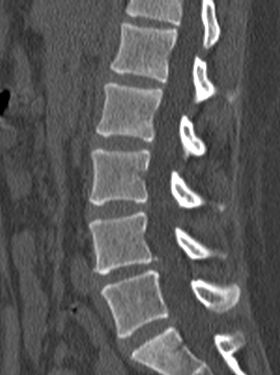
CT of the lumbar spine, sagittal slice.
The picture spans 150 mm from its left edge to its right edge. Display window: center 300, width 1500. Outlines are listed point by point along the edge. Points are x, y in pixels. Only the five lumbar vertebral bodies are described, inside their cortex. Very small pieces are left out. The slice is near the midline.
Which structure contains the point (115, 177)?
The L3 body.
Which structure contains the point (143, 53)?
The L1 body.
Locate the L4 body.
Outline 136,215 144,217 144,231 139,234 138,242 145,244 148,261 126,262 120,266 109,266 106,271 97,271 100,261 91,223 130,219.
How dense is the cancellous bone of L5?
Trabecular attenuation at L5 is about 220 HU.
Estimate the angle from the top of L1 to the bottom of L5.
The angle between the upper endplate of L1 and the lower endplate of L5 is about 25°.